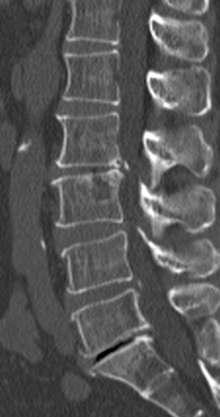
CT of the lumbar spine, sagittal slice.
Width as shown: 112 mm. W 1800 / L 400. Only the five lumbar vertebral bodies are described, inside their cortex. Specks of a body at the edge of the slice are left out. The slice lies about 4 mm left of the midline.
The slice cuts through L1, L2, L3, L4 and L5. Trabecular attenuation: 140 HU at L1, 120 HU at L2, 110 HU at L3, 150 HU at L4 and 130 HU at L5.